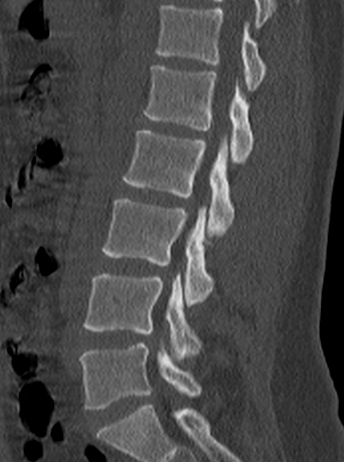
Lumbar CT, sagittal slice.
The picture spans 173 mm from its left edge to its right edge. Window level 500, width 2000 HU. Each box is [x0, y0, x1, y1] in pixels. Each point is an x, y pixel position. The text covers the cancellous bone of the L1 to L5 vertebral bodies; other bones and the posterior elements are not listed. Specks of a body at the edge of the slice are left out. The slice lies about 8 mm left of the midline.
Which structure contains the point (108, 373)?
The body of L5.
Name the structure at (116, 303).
The body of L4.
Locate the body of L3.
Box [105, 200, 184, 264].
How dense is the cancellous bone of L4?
The cancellous bone of L4 measures about 250 HU.